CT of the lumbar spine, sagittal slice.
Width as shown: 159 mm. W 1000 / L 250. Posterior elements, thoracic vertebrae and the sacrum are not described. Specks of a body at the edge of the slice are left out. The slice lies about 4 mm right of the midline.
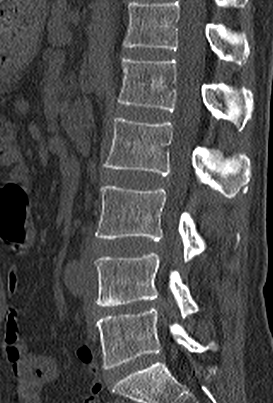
The slice shows the L1, L2, L3, L4 and L5 vertebral bodies. The cancellous bone measures about 130 HU at L1, 150 HU at L2, 140 HU at L3, 160 HU at L4 and 160 HU at L5. The angle between the upper endplate of L1 and the lower endplate of L5 is about 25°. Heights of L4 within the cortex: about 28 mm anterior, 22 mm central, 24 mm posterior.